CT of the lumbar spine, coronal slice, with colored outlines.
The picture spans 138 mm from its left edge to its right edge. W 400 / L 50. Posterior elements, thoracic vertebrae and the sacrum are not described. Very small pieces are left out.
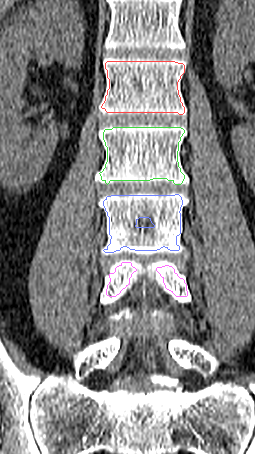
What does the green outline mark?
The cancellous bone of the L2 body. Mean attenuation inside L2: about 160 HU.
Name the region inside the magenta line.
The cancellous bone of the L4 body.
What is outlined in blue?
The cancellous bone of the L3 body.
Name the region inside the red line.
The cancellous bone of the L1 body. Trabecular attenuation at L1 is about 130 HU.